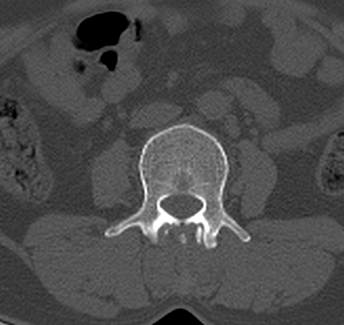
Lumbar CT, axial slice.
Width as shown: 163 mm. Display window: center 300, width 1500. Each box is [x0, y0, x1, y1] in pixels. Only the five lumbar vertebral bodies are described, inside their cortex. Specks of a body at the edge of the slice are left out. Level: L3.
Position of the body of L3: box [142, 127, 225, 202].
- The L3 vertebral body is shown.
- It measures about 39 mm across and 36 mm from front to back on this slice.
- Trabecular attenuation at L3 is about 210 HU.